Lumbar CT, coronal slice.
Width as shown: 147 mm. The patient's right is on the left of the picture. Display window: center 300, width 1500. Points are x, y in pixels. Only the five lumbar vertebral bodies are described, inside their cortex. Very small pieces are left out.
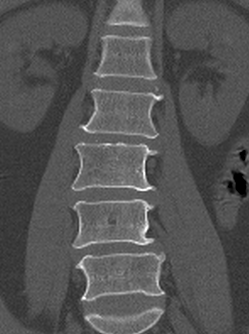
The body of L1 is at (124, 56).
The body of L2 is at (116, 112).
Position of the body of L3: (114, 165).
The body of L4 is at (100, 221).
Body of L5: (115, 273).
Lumbar vertebral bodies on this slice: L1, L2, L3, L4 and L5. Trabecular attenuation: 130 HU at L1, 150 HU at L2, 160 HU at L3, 160 HU at L4 and 160 HU at L5.